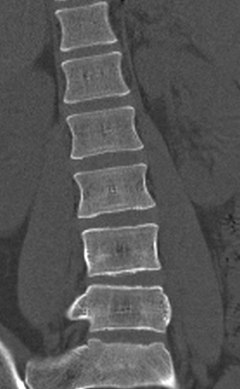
Lumbar CT, coronal slice.
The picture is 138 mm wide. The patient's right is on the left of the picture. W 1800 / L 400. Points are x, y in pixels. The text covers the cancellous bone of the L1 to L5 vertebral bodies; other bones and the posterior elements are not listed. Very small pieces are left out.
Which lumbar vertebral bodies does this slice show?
L1, L2, L3, L4 and L5.
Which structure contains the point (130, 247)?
The body of L4.
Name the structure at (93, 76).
The body of L1.
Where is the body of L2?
(105, 131).
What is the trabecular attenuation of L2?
Mean attenuation inside L2: about 200 HU.